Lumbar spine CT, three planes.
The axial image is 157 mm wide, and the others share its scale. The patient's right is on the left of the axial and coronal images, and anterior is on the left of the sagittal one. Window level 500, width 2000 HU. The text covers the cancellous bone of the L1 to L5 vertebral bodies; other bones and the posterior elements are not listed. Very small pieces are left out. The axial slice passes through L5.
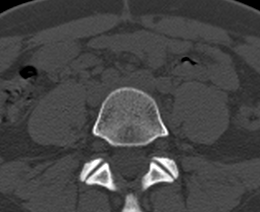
Image 1, axial: L5, about 280 HU.
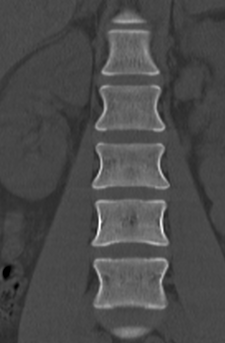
Image 2, coronal: L1, L2, L3, L4 and L5.
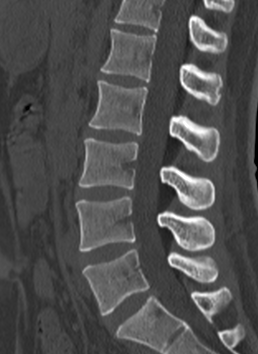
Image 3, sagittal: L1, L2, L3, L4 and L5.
- Trabecular attenuation: 250 HU at L1, 260 HU at L2, 270 HU at L3, 270 HU at L4 and 270 HU at L5.
- Lordosis from the top of L1 to the bottom of L5 measures about 40°.
- Inside its endplates, L2 is about 28 mm high at the front, 26 mm centrally and 28 mm at the back.
- Heights of L1 within the cortex: about 26 mm anterior, 24 mm central, 28 mm posterior.